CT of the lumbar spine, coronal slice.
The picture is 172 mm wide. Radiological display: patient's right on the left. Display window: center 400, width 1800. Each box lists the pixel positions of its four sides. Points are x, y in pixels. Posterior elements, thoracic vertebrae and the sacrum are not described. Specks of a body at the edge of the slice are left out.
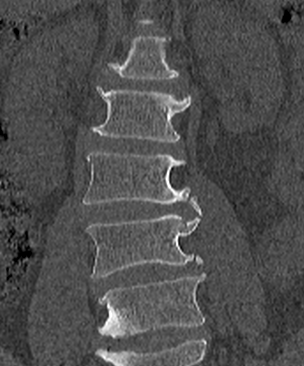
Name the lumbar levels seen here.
L1, L2, L3, L4 and L5.
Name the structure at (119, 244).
The L4 vertebral body.
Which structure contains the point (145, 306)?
The L5 vertebral body.
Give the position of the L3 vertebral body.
Box left=86, top=153, right=176, bottom=203.
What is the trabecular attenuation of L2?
Mean attenuation inside L2: about 150 HU.